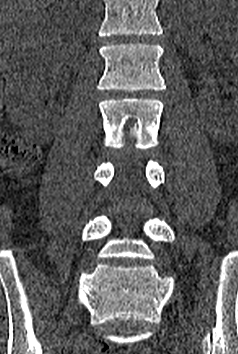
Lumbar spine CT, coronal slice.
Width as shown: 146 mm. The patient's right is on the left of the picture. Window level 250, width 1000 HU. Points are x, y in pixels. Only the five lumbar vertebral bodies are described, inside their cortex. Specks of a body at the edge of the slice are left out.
- Lumbar vertebral bodies on this slice: L1, L2, L3, L4 and L5.
- The cancellous bone measures about 300 HU at L1, 320 HU at L2 and 310 HU at L5.
Body of L1: (129, 66).
The body of L2 is at (113, 110).
The body of L3 is at (154, 173).
Body of L4, in 3 parts: (103, 226); (117, 250); (156, 230).
Position of the body of L5: (113, 291).